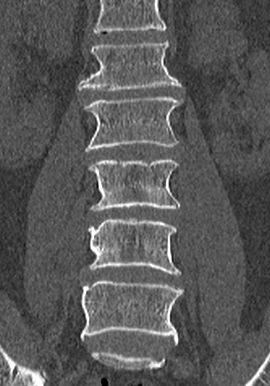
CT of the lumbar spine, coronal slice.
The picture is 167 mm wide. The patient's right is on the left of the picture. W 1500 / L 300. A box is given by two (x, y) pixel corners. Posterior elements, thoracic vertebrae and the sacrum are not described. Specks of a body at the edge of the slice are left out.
Lumbar vertebral bodies on this slice: L1, L2, L3, L4 and L5. The cancellous bone measures about 140 HU at L1, 160 HU at L2, 190 HU at L3, 220 HU at L4 and 170 HU at L5.
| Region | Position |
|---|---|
| body of L1 | box (90, 45)-(175, 87) |
| body of L2 | box (89, 98)-(179, 147) |
| body of L3 | box (97, 162)-(176, 207) |
| body of L4 | box (94, 222)-(175, 272) |
| body of L5 | box (85, 283)-(178, 332) |